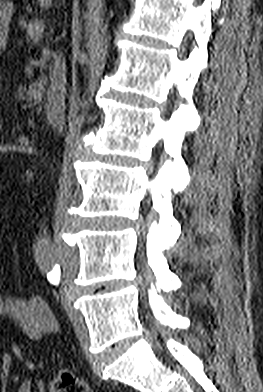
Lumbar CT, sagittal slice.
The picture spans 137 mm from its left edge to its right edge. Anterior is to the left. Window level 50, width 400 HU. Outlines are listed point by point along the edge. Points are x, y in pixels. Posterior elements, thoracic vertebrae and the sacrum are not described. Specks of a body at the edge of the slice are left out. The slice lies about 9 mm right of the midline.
Lumbar vertebral bodies on this slice: L1, L2, L3, L4 and L5.
{"L1 vertebral body": "outline (122, 43) (174, 53) (174, 69) (163, 99) (114, 86) (124, 67)", "L2 vertebral body": "outline (107, 101) (117, 107) (156, 111) (157, 128) (145, 159) (130, 153) (102, 153) (90, 141) (106, 128)", "L3 vertebral body": "outline (91, 164) (141, 169) (143, 182) (136, 216) (83, 215) (79, 211) (87, 200) (88, 192) (78, 167)", "L4 vertebral body": "outline (129, 230) (134, 237) (130, 259) (132, 276) (109, 276) (80, 284) (78, 279) (82, 274) (83, 260) (78, 236) (117, 234)", "L5 vertebral body": "outline (127, 289) (136, 292) (134, 313) (140, 331) (129, 336) (118, 336) (97, 351) (93, 350) (90, 322) (77, 306) (78, 301) (84, 297) (114, 295)"}